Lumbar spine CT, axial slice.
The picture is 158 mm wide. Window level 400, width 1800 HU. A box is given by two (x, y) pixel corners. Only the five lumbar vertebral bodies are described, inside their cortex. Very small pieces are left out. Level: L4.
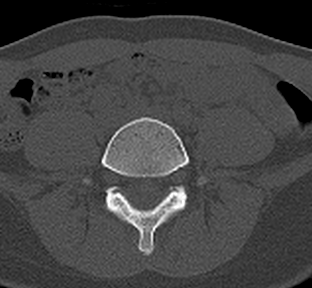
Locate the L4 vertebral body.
Box (104, 119)-(185, 174).
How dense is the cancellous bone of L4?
The cancellous bone of L4 measures about 300 HU.